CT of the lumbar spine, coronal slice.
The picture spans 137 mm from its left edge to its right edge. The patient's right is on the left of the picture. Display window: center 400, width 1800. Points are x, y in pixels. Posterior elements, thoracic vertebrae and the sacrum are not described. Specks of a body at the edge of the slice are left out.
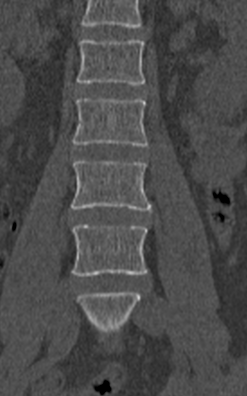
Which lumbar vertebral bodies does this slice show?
L1, L2, L3, L4 and L5.
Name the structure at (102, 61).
The L1 body.
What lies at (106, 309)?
The L5 body.
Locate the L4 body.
(100, 248).
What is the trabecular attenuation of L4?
Trabecular attenuation at L4 is about 130 HU.